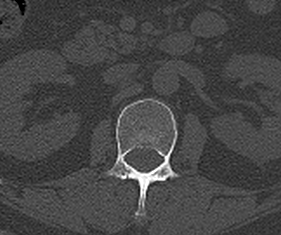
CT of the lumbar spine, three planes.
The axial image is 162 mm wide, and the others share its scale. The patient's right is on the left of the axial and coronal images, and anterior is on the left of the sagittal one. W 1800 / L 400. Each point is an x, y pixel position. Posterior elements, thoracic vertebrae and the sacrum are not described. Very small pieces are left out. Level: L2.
Image 1, axial: L2 body at (147, 123).
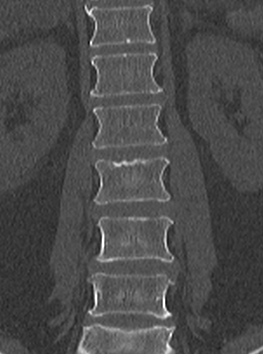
Image 2, coronal: L1 body at (119, 74); L2 body at (136, 125); L3 body at (141, 181); L4 body at (126, 238); L5 body at (114, 293).
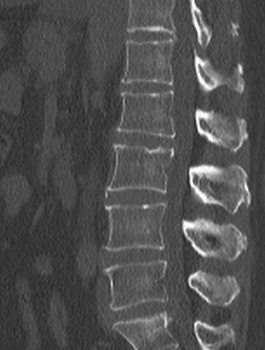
Image 3, sagittal: L1 body at (148, 61); L2 body at (143, 113); L3 body at (136, 168); L4 body at (132, 227); L5 body at (132, 283).
- The cancellous bone measures about 130 HU at L1, 120 HU at L2, 120 HU at L3, 120 HU at L4 and 120 HU at L5.
- The angle between the upper endplate of L1 and the lower endplate of L5 is about 10°.
- Inside its endplates, L3 is about 25 mm high at the front, 20 mm centrally and 24 mm at the back.
- Heights of L5 within the cortex: about 24 mm anterior, 21 mm central, 22 mm posterior.